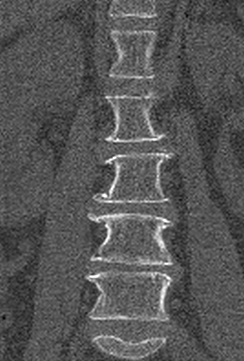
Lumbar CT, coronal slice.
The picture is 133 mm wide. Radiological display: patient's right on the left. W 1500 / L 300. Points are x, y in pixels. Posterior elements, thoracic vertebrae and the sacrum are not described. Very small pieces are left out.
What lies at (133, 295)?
The body of L5.
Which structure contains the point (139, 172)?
The body of L3.
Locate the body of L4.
(132, 237).
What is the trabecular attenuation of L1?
The cancellous bone of L1 measures about 90 HU.